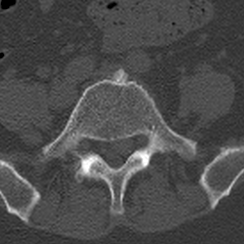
Lumbar spine CT, 5 transverse slices.
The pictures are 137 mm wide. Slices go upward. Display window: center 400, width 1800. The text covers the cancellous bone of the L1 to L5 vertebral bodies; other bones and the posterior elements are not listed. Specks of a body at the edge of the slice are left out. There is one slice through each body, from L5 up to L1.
Image 1, axial: L5, about 130 HU.
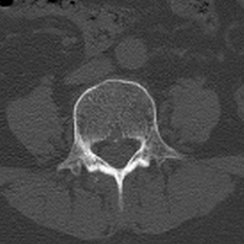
Image 2, axial: L4, about 100 HU.
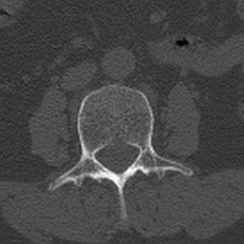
Image 3, axial: L3, about 100 HU.
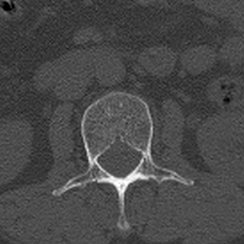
Image 4, axial: L2, about 130 HU.
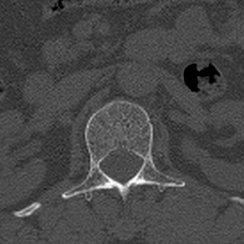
Image 5, axial: L1, about 140 HU.
Summary: The cancellous bone measures about 120 HU at L1, 120 HU at L2, 100 HU at L3, 90 HU at L4 and 110 HU at L5.